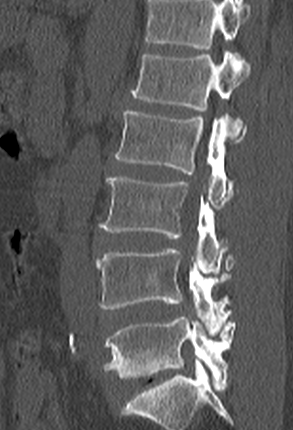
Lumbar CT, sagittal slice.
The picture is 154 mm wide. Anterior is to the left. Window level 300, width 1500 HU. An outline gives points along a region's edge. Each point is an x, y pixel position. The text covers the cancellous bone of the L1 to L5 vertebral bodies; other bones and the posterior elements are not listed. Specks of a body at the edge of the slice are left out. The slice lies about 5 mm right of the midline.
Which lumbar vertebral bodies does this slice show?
L1, L2, L3, L4 and L5.
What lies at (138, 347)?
The body of L5.
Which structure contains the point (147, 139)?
The body of L2.
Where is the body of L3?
Outline 115,178 157,186 184,185 177,209 178,233 109,230 106,222 113,210 115,188 111,181.
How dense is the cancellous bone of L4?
Trabecular attenuation at L4 is about 140 HU.
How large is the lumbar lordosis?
The angle between the upper endplate of L1 and the lower endplate of L5 is about 15°.